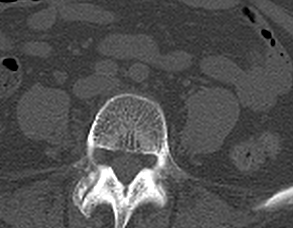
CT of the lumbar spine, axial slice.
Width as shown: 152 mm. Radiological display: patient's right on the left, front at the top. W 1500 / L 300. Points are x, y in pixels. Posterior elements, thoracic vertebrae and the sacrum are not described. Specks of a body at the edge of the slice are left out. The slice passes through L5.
- The L5 vertebral body is shown.
- Cross-sectional area of the cancellous bone of L5: about 8.6 cm².
- The cancellous bone of L5 measures about 160 HU.
Position of the body of L5: (126, 119).